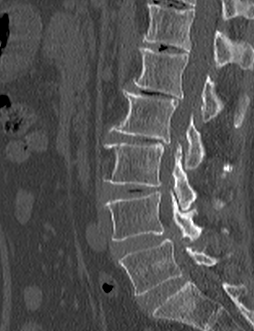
Lumbar spine CT, sagittal slice.
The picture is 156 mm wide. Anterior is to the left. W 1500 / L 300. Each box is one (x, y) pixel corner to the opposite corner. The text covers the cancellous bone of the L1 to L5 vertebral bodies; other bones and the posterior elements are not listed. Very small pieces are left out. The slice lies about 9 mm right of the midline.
{"L1 body": "box (138, 50) to (186, 97)", "L2 body": "box (121, 95) to (173, 141)", "L3 body": "box (112, 146) to (161, 185)", "L4 body": "box (110, 195) to (161, 240)", "L5 body": "box (123, 242) to (180, 296)"}
The slice cuts through L1, L2, L3, L4 and L5. The cancellous bone measures about 120 HU at L1, 100 HU at L2, 100 HU at L3, 60 HU at L4 and 120 HU at L5.